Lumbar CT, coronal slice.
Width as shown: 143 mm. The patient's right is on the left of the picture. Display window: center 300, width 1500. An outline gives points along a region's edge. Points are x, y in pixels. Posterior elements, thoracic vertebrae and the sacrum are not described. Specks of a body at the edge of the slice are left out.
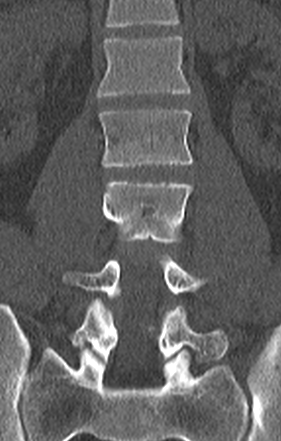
The slice shows the L1, L2, L3 and L4 vertebral bodies.
L1 body: outline 108,39 179,39 178,66 188,89 100,96 110,69.
The L2 body is at outline 142,110 188,113 184,145 190,164 105,164 107,134 102,114.
The L3 body is at outline 113,182 179,184 185,187 182,215 171,231 171,236 175,240 163,241 151,233 156,229 146,222 157,210 155,207 139,206 127,220 116,220 110,216 105,204.
The L4 body is at outline 171,267 178,269 181,273 177,280 168,276 168,270.